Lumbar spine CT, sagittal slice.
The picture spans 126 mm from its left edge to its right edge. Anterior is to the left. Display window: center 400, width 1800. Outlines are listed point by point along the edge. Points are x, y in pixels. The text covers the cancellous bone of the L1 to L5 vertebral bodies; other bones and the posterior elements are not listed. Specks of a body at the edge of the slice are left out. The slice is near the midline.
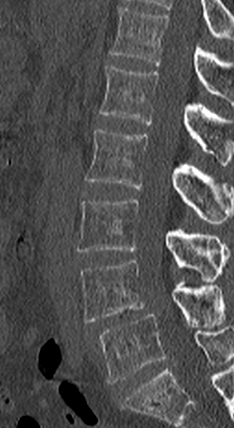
The slice shows the L1, L2, L3, L4 and L5 vertebral bodies. The cancellous bone measures about 140 HU at L1, 120 HU at L2, 90 HU at L3, 110 HU at L4 and 120 HU at L5. Heights of L4 within the cortex: about 28 mm anterior, 21 mm central, 24 mm posterior.
{"L1 vertebral body": "outline 108,66 132,74 155,74 155,86 143,99 150,106 147,122 101,112 109,94", "L2 vertebral body": "outline 96,131 105,135 146,137 144,149 131,161 139,173 138,185 88,178 96,161", "L3 vertebral body": "outline 86,201 137,202 135,216 121,221 119,226 122,233 131,231 133,235 133,247 130,250 105,248 94,252 79,251 85,225", "L4 vertebral body": "outline 133,261 138,273 128,286 138,293 141,307 124,306 87,323 82,271 120,267", "L5 vertebral body": "outline 151,316 155,322 155,339 159,341 163,358 143,363 126,377 119,377 109,383 111,372 103,334 115,325 130,324"}